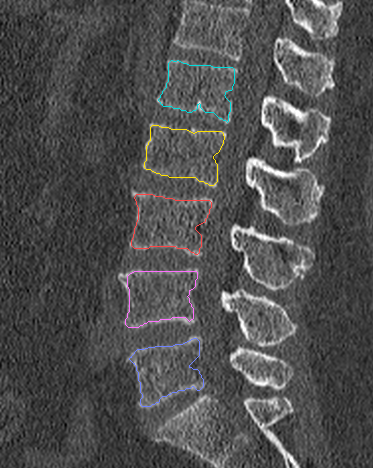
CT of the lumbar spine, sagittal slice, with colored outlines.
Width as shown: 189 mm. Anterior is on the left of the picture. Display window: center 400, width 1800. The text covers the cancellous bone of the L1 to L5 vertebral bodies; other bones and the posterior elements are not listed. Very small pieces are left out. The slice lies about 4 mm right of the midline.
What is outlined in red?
The cancellous bone of the body of L3. Trabecular attenuation at L3 is about 140 HU.
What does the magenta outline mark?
The body of L4.
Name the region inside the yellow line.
The cancellous bone of the body of L2. The cancellous bone of L2 measures about 110 HU.
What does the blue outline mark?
The cancellous bone of the body of L5.
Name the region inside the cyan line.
The body of L1.